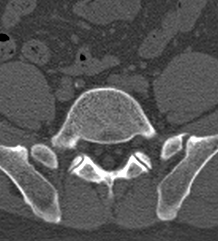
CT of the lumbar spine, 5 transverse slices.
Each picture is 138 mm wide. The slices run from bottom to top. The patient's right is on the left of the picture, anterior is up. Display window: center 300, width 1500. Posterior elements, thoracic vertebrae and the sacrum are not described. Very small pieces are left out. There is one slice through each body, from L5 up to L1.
Image 1, axial: L5, about 200 HU.
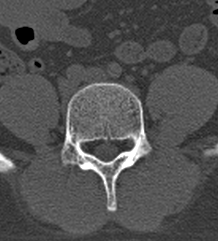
Image 2, axial: L4, about 170 HU.
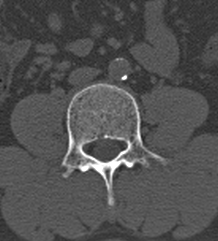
Image 3, axial: L3, about 170 HU.
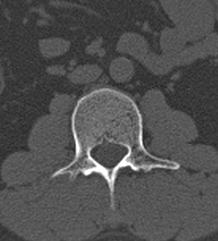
Image 4, axial: L2, about 170 HU.
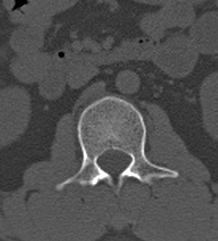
Image 5, axial: L1, about 190 HU.
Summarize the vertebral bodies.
The cancellous bone measures about 200 HU at L1, 170 HU at L2, 160 HU at L3, 170 HU at L4 and 190 HU at L5.